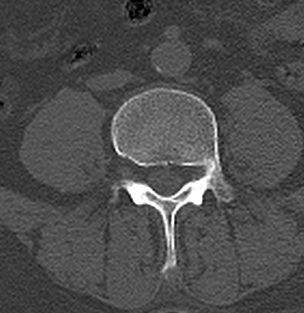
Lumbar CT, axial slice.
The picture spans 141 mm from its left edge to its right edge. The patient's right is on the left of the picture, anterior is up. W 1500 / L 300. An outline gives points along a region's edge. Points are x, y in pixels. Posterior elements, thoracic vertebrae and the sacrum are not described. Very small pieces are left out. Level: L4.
The L4 vertebral body is shown. Here it is about 47 mm across and 34 mm from front to back. Mean attenuation inside L4: about 170 HU.
Position of the L4 body: outline 157,90 190,96 211,112 213,163 139,163 119,151 114,133 117,116 130,101.